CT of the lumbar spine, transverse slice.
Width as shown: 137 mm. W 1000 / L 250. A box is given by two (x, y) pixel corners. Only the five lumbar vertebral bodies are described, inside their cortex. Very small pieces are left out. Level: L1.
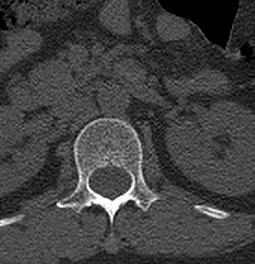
- The slice cuts through the L1 vertebral body.
- It measures about 35 mm across and 31 mm from front to back on this slice.
- Mean attenuation inside L1: about 140 HU.
L1 body: box (76, 120)-(141, 178).